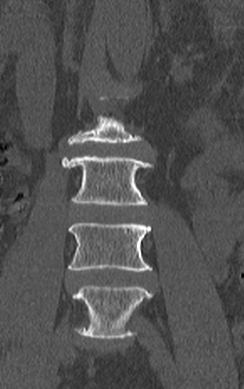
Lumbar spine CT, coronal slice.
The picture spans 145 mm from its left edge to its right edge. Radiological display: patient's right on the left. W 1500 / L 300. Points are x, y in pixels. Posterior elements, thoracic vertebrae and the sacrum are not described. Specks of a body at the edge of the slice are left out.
- The slice shows the L2, L3, L4 and L5 vertebral bodies.
- Trabecular attenuation: 130 HU at L3, 130 HU at L4 and 160 HU at L5.
Body of L2: (112, 133).
Body of L3: (107, 181).
The body of L4 is at (117, 246).
The body of L5 is at (109, 306).